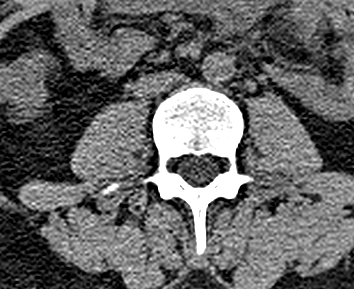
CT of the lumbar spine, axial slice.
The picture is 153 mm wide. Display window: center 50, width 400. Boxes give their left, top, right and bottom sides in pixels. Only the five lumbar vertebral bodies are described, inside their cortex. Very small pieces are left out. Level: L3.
{"L3 vertebral body": "box left=156, top=92, right=240, bottom=152"}
The slice cuts through the L3 vertebral body. It measures about 36 mm across and 26 mm from front to back on this slice.